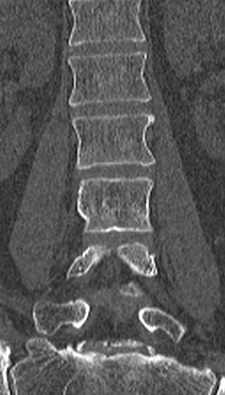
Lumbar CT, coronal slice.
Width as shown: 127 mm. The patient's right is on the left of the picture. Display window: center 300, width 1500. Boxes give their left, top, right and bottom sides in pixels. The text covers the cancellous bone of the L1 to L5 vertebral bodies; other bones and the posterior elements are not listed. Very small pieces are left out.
The slice shows the L1, L2, L3 and L4 vertebral bodies. Trabecular attenuation: 100 HU at L1, 120 HU at L2 and 140 HU at L3.
The L1 body is at box left=70, top=53, right=148, bottom=104.
L2 body: box left=74, top=115, right=153, bottom=168.
L3 body: box left=81, top=180, right=150, bottom=232.
L4 body, in 2 parts: box left=79, top=251, right=94, bottom=268; box left=122, top=245, right=153, bottom=274.